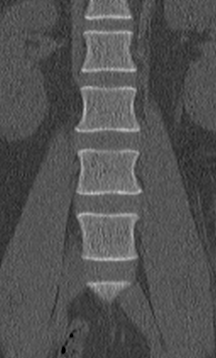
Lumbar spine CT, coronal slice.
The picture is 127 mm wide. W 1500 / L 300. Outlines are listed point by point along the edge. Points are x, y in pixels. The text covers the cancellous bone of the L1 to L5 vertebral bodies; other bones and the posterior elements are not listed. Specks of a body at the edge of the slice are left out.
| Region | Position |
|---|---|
| L1 body | outline (90, 33) (130, 34) (127, 53) (134, 70) (85, 71) (91, 50) (85, 34) |
| L2 body | outline (84, 88) (133, 88) (132, 113) (138, 130) (78, 130) (86, 116) |
| L3 body | outline (80, 152) (137, 152) (132, 175) (139, 192) (79, 193) (83, 175) |
| L4 body | outline (102, 214) (137, 215) (132, 225) (130, 246) (133, 258) (90, 259) (87, 256) (89, 251) (86, 232) (79, 216) |
| L5 body | outline (96, 283) (123, 283) (123, 285) (122, 287) (114, 288) (110, 291) (105, 292) (100, 288) (93, 287) (93, 284) |
The slice cuts through L1, L2, L3, L4 and L5. Trabecular attenuation: 170 HU at L1, 170 HU at L2, 170 HU at L3 and 170 HU at L4.